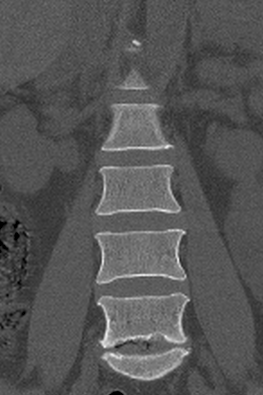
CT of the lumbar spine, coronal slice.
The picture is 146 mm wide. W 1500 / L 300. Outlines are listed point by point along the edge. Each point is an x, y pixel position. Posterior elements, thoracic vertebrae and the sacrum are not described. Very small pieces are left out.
{"body of L1": "outline (129, 82) (138, 82) (143, 87) (127, 87)", "body of L2": "outline (119, 105) (156, 106) (152, 117) (166, 146) (105, 150) (117, 124)", "body of L3": "outline (159, 166) (171, 168) (168, 188) (179, 211) (154, 209) (98, 213) (106, 189) (102, 172) (104, 168)", "body of L4": "outline (171, 231) (183, 232) (176, 247) (176, 258) (184, 278) (166, 274) (127, 274) (106, 282) (98, 281) (104, 265) (104, 251) (98, 235)", "body of L5": "outline (178, 294) (186, 298) (179, 317) (183, 341) (156, 333) (118, 339) (104, 344) (109, 321) (100, 304) (102, 298) (162, 298)"}
The slice shows the L1, L2, L3, L4 and L5 vertebral bodies. Trabecular attenuation: 230 HU at L2, 200 HU at L3, 210 HU at L4 and 210 HU at L5.